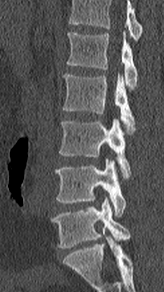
Lumbar spine CT, 5 sagittal slices.
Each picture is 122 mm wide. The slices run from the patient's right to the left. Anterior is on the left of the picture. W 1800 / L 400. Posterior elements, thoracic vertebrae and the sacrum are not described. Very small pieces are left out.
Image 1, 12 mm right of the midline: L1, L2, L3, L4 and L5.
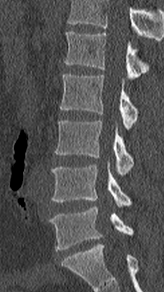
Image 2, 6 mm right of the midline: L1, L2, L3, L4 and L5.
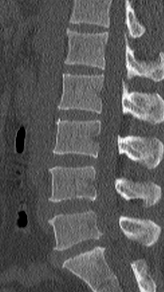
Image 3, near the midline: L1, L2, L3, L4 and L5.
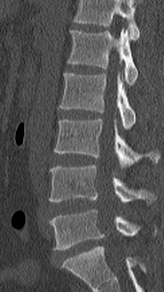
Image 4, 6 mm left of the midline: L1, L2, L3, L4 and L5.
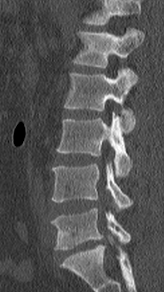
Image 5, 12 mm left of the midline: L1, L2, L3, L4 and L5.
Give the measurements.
Trabecular attenuation: 220 HU at L1, 240 HU at L2, 240 HU at L3, 240 HU at L4 and 270 HU at L5. The angle between the upper endplate of L1 and the lower endplate of L5 is about 15°. Inside its endplates, L5 is about 25 mm high at the front, 20 mm centrally and 21 mm at the back. Inside its endplates, L2 is about 26 mm high at the front, 24 mm centrally and 26 mm at the back.